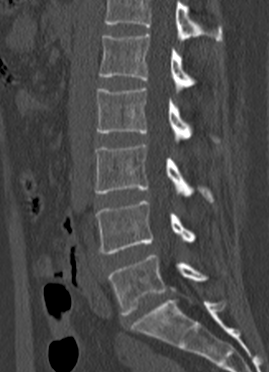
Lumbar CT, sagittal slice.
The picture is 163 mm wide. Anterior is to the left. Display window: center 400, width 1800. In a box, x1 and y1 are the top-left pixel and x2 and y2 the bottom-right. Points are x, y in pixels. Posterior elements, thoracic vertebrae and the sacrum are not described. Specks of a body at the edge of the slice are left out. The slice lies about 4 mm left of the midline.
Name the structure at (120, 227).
The L4 vertebral body.
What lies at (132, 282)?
The L5 vertebral body.
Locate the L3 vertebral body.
Box x1=97 y1=146 x2=147 y2=193.
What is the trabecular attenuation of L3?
The cancellous bone of L3 measures about 150 HU.